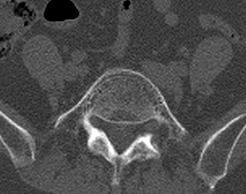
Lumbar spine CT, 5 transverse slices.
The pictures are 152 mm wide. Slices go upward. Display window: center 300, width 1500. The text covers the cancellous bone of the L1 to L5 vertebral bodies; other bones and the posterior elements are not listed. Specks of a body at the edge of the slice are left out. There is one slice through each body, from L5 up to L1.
Image 1, axial: L5, about 70 HU.
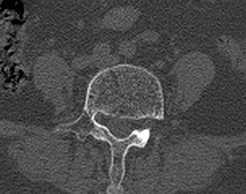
Image 2, axial: L4, about 40 HU.
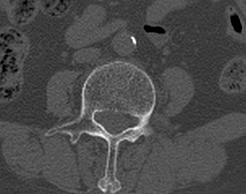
Image 3, axial: L3, about 50 HU.
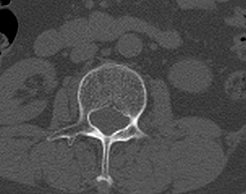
Image 4, axial: L2, about 70 HU.
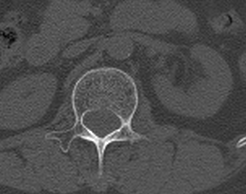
Image 5, axial: L1, about 70 HU.
Trabecular attenuation: 50 HU at L1, 50 HU at L2, 50 HU at L3, 40 HU at L4 and 50 HU at L5.